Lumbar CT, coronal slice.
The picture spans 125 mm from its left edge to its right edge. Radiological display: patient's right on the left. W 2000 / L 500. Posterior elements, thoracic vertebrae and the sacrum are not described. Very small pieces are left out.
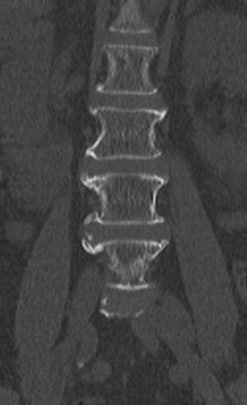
The slice shows the L1, L2, L3 and L4 vertebral bodies. The cancellous bone measures about 90 HU at L1, 100 HU at L2 and 60 HU at L3.